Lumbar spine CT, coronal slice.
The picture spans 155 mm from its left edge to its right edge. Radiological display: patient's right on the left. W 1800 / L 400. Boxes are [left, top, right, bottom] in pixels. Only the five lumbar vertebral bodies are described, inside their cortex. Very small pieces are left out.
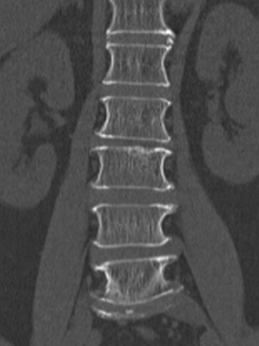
Lumbar vertebral bodies on this slice: L1, L2, L3, L4 and L5. The cancellous bone measures about 80 HU at L1, 130 HU at L2, 130 HU at L3, 160 HU at L4 and 120 HU at L5.
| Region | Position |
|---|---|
| L1 vertebral body | box [105, 43, 168, 85] |
| L2 vertebral body | box [102, 98, 168, 141] |
| L3 vertebral body | box [94, 148, 167, 190] |
| L4 vertebral body | box [97, 205, 168, 246] |
| L5 vertebral body | box [103, 258, 171, 304]; box [157, 285, 168, 295] |